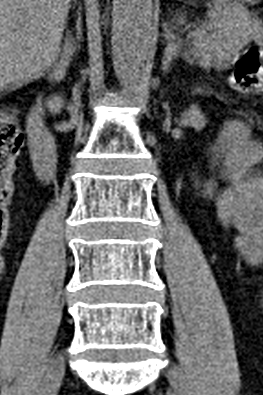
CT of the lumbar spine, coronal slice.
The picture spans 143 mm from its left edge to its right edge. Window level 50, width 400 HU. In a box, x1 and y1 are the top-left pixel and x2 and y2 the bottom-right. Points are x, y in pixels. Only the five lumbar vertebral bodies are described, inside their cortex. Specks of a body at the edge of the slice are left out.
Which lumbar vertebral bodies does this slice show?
L2, L3, L4 and L5.
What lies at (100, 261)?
The L4 body.
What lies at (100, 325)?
The L5 body.
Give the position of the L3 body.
Box x1=70 y1=176 x2=157 y2=224.
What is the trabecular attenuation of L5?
The cancellous bone of L5 measures about 110 HU.